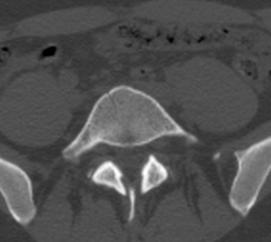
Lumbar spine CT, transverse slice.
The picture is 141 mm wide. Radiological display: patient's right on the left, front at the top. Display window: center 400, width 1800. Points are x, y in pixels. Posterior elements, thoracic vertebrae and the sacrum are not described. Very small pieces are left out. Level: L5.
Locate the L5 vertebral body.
(124, 116).
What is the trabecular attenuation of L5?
Mean attenuation inside L5: about 310 HU.